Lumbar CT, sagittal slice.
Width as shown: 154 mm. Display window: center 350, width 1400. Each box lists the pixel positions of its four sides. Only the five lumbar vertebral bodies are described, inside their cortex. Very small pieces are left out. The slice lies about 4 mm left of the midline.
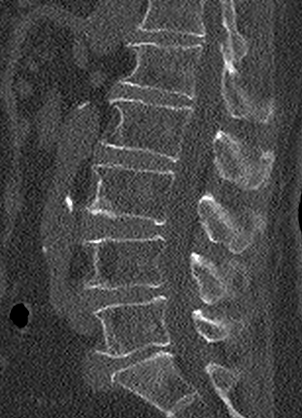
Position of the body of L1: box left=131, top=44, right=200, bottom=96.
Body of L2: box left=104, top=99, right=190, bottom=158.
The body of L3 is at box left=92, top=164, right=172, bottom=223.
Position of the body of L4: box left=87, top=237, right=162, bottom=288.
Position of the body of L5: box left=97, top=298, right=168, bottom=357.
The slice shows the L1, L2, L3, L4 and L5 vertebral bodies. Trabecular attenuation: 50 HU at L1, 50 HU at L2, 50 HU at L3, 40 HU at L4 and 60 HU at L5. Lordosis from the top of L1 to the bottom of L5 measures about 20°. Inside its endplates, L3 is about 25 mm high at the front, 24 mm centrally and 26 mm at the back.